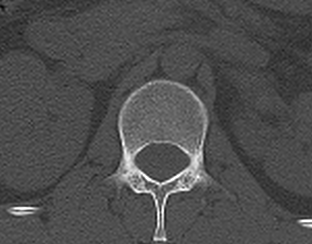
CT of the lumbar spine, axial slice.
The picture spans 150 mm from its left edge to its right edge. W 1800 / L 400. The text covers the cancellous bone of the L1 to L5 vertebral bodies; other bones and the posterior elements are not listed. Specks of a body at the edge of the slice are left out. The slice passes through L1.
The L1 vertebral body is shown. Cross-sectional area of the cancellous bone of L1: about 10.4 cm².